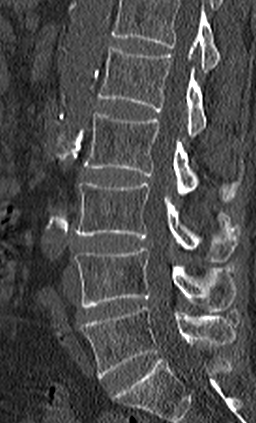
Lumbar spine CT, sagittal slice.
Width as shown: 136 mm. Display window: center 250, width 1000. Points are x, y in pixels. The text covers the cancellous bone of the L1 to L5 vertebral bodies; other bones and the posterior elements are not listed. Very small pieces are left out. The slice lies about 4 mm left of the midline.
The slice cuts through L1, L2, L3, L4 and L5. The cancellous bone measures about 70 HU at L1, 60 HU at L2, 50 HU at L3, 60 HU at L4 and 70 HU at L5. Heights of L1 within the cortex: about 26 mm anterior, 22 mm central, 28 mm posterior.
Body of L1: (138, 77).
Body of L2: (117, 143).
Body of L3: (104, 209).
Body of L4: (105, 276).
Position of the body of L5: (118, 339).